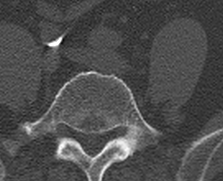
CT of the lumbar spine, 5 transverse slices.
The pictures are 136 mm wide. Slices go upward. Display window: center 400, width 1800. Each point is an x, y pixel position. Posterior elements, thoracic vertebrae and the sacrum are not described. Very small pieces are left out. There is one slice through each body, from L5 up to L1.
Image 1, axial: L5 body at (90, 102).
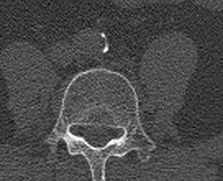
Image 2, axial: L4 body at (98, 97).
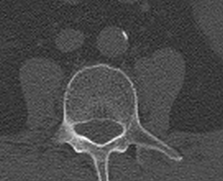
Image 3, axial: L3 body at (100, 92).
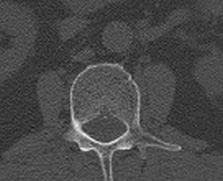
Image 4, axial: L2 body at (107, 89).
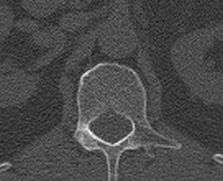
Image 5, axial: L1 body at (108, 87).
The cancellous bone measures about 100 HU at L1, 100 HU at L2, 90 HU at L3, 90 HU at L4 and 100 HU at L5.